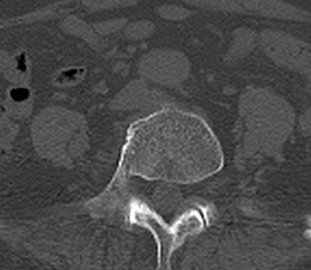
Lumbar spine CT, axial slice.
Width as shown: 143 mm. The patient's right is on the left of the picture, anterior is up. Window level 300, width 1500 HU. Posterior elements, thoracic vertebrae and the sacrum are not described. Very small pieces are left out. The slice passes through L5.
The L5 vertebral body is shown. Here it is about 44 mm across and 33 mm from front to back. Mean attenuation inside L5: about 100 HU.